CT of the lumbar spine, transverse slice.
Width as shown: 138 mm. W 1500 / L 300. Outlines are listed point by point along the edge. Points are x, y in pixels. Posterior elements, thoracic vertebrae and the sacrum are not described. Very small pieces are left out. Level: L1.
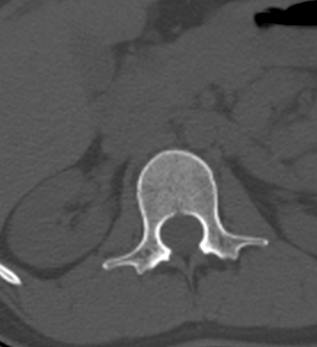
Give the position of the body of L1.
Outline 172,153 190,155 206,167 215,196 214,222 183,210 155,225 148,221 140,200 144,173 161,155.
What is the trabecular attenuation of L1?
Mean attenuation inside L1: about 280 HU.